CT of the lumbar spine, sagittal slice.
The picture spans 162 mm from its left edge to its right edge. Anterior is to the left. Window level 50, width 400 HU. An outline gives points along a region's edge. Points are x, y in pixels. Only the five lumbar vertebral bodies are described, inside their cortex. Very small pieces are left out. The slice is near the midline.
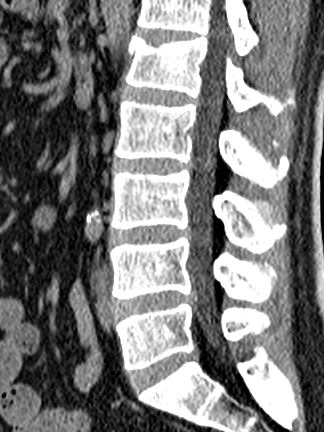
- The slice shows the L1, L2, L3, L4 and L5 vertebral bodies.
- The angle between the upper endplate of L1 and the lower endplate of L5 is about 20°.
Position of the L1 body: outline 135,40 149,50 174,43 202,41 203,51 197,64 196,93 131,83 130,76 137,60 137,53 133,50.
L2 body: outline 126,102 168,111 191,107 191,124 184,133 188,156 120,155.
L3 body: outline 122,175 155,179 185,175 181,197 183,223 157,221 116,225 119,200 117,179.
Position of the L4 body: outline 179,243 185,243 181,267 187,289 161,287 131,295 115,294 117,266 114,253 118,249 171,247.
Position of the L5 body: outline 182,307 187,309 185,329 191,347 130,369 121,325 134,317.